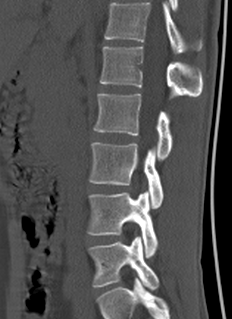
Lumbar CT, 7 sagittal slices.
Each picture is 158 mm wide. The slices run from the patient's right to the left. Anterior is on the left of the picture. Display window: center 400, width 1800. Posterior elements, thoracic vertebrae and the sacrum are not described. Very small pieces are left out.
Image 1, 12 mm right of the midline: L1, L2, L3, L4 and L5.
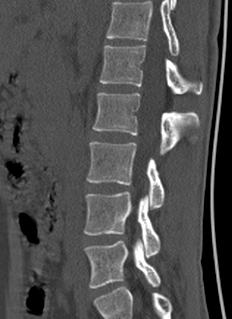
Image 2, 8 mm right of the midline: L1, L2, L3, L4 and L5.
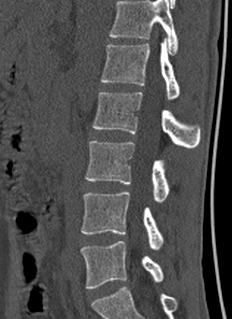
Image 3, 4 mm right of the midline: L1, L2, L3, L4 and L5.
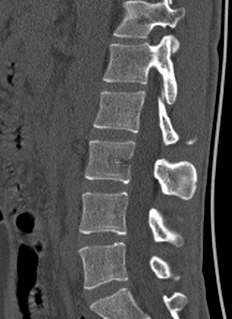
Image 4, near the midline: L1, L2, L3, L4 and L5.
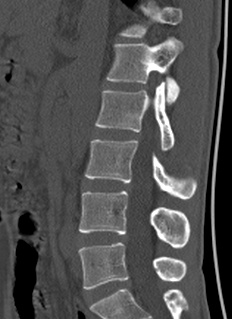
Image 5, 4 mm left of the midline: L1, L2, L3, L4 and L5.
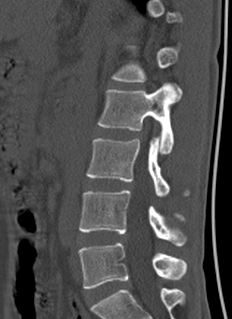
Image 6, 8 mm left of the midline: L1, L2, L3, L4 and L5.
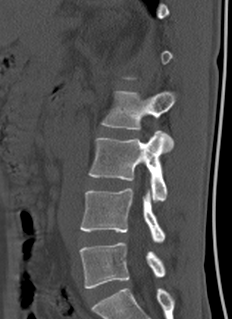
Image 7, 12 mm left of the midline: L2, L3, L4 and L5.
Summary: The cancellous bone measures about 220 HU at L1, 220 HU at L2, 220 HU at L3, 230 HU at L4 and 250 HU at L5. The angle between the upper endplate of L1 and the lower endplate of L5 is about 15°. Heights of L5 within the cortex: about 26 mm anterior, 20 mm central, 22 mm posterior. Heights of L1 within the cortex: about 22 mm anterior, 22 mm central, 24 mm posterior.